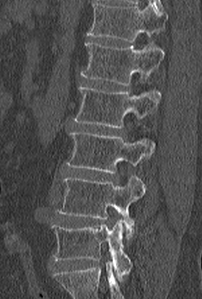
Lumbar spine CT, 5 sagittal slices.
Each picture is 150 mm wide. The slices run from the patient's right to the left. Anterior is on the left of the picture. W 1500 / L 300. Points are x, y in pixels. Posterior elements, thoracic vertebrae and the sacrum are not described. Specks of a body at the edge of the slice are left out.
Image 1, 12 mm right of the midline: L1 body at (107, 63); L2 body at (104, 108); L3 body at (90, 152); L4 body at (83, 198); L5 body at (73, 243).
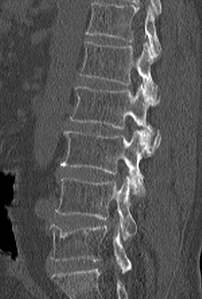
Image 2, 6 mm right of the midline: L1 body at (104, 62); L2 body at (100, 106); L3 body at (85, 149); L4 body at (78, 197); L5 body at (82, 243).
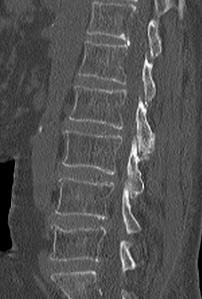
Image 3, near the midline: L1 body at (101, 61); L2 body at (97, 105); L3 body at (83, 149); L4 body at (78, 197); L5 body at (78, 243).
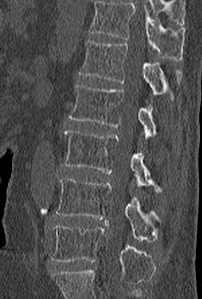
Image 4, 6 mm left of the midline: L1 body at (104, 61); L2 body at (96, 105); L3 body at (85, 149); L4 body at (78, 198); L5 body at (74, 243).
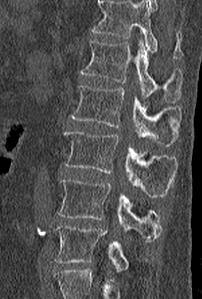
Image 5, 12 mm left of the midline: L1 body at (110, 61); L2 body at (102, 105); L3 body at (93, 151); L4 body at (81, 198); L5 body at (77, 244).
The cancellous bone measures about 60 HU at L1, 50 HU at L2, 40 HU at L3, 50 HU at L4 and 50 HU at L5. The angle from the top of L1 to the bottom of L5 measures less than 10°. Inside its endplates, L3 is about 25 mm high at the front, 21 mm centrally and 26 mm at the back. Inside its endplates, L4 is about 28 mm high at the front, 24 mm centrally and 26 mm at the back.